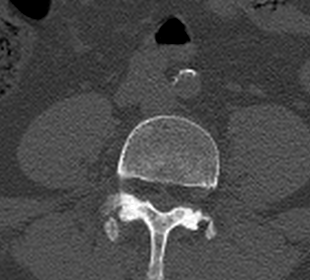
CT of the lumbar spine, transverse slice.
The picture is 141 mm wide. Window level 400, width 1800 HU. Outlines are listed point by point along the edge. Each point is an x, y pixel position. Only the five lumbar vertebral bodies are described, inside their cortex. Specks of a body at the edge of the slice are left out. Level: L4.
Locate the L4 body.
Outline (156, 117) (181, 117) (211, 138) (218, 161) (215, 183) (184, 185) (122, 170) (131, 134).
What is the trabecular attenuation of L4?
Mean attenuation inside L4: about 210 HU.